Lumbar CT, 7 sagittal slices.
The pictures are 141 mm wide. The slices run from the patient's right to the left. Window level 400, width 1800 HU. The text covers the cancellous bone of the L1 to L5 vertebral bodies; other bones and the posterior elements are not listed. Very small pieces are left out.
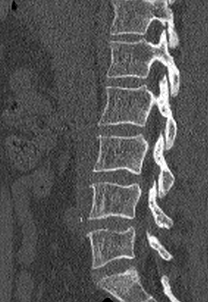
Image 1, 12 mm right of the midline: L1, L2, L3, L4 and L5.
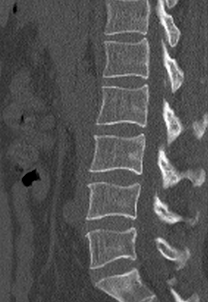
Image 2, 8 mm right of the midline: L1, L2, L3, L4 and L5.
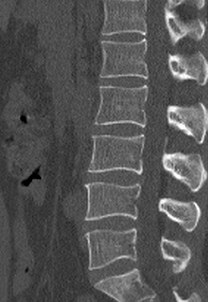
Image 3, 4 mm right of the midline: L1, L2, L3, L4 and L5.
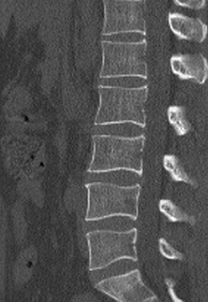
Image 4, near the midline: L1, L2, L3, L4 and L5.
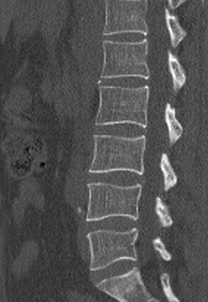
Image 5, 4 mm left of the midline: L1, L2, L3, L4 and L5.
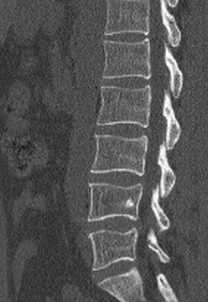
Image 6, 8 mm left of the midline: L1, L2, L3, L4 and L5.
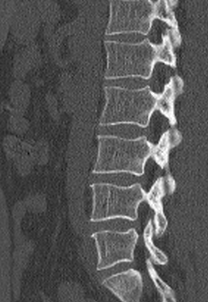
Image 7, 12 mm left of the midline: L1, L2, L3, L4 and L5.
Summary: The cancellous bone measures about 170 HU at L1, 170 HU at L2, 170 HU at L3, 170 HU at L4 and 200 HU at L5. Lordosis from the top of L1 to the bottom of L5 measures about 20°. Heights of L2 within the cortex: about 25 mm anterior, 21 mm central, 25 mm posterior. Heights of L3 within the cortex: about 24 mm anterior, 20 mm central, 23 mm posterior.